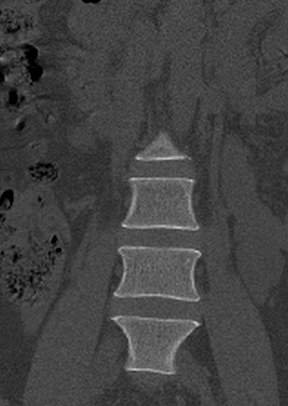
Lumbar spine CT, coronal slice.
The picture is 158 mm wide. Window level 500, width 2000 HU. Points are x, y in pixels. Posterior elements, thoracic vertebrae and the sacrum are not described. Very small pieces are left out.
Lumbar vertebral bodies on this slice: L2, L3, L4 and L5. Trabecular attenuation: 210 HU at L3, 240 HU at L4 and 230 HU at L5.
Position of the L2 body: (160, 150).
The L3 body is at (159, 201).
Position of the L4 body: (148, 271).
The L5 body is at (153, 341).